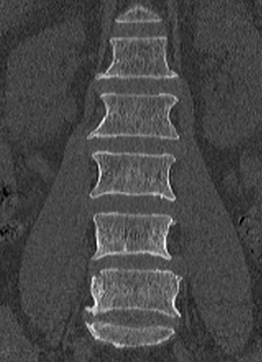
Lumbar CT, coronal slice.
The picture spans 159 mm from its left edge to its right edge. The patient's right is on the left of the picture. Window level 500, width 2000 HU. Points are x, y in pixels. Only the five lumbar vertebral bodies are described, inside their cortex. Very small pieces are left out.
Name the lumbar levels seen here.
L1, L2, L3, L4 and L5.
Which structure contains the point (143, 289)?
The body of L5.
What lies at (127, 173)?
The body of L3.
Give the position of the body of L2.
(147, 116).
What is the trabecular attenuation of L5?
Mean attenuation inside L5: about 280 HU.